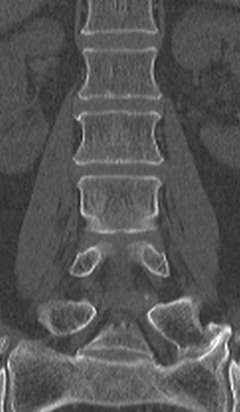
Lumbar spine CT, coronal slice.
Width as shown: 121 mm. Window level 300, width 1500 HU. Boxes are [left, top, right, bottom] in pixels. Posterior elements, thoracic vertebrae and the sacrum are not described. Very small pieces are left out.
The body of L1 is at box [81, 50, 159, 99].
The body of L2 is at box [75, 112, 161, 164].
The body of L3 is at box [81, 178, 158, 229].
The body of L4 appears in 2 pieces: box [79, 249, 97, 267]; box [142, 247, 164, 269].
The body of L5 is at box [91, 332, 146, 352].
Findings: The slice shows the L1, L2, L3, L4 and L5 vertebral bodies.